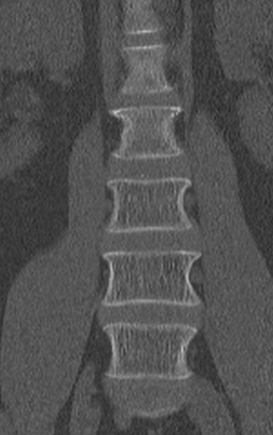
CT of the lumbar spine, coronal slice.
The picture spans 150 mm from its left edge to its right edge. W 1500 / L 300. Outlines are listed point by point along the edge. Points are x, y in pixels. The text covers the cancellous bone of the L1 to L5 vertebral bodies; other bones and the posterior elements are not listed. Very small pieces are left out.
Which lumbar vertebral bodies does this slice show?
L1, L2, L3, L4 and L5.
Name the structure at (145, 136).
The L2 vertebral body.
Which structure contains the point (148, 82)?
The L1 vertebral body.
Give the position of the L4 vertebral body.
Outline (166, 252) (195, 254) (186, 279) (197, 303) (106, 303) (113, 280) (108, 254).
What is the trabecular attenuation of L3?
Trabecular attenuation at L3 is about 70 HU.